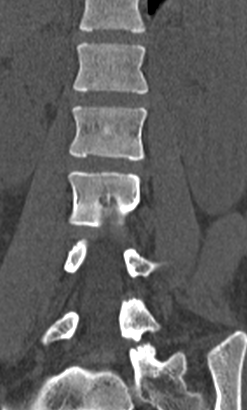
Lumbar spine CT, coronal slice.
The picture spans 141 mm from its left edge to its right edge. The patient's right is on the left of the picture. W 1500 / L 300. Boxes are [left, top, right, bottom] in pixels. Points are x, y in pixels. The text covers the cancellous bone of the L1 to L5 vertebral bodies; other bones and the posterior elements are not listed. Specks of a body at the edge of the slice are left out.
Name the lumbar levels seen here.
L1, L2, L3 and L4.
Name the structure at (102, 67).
The L1 body.
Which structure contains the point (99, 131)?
The L2 body.
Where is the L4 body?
Box [73, 248, 83, 260].
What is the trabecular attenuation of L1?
Mean attenuation inside L1: about 290 HU.